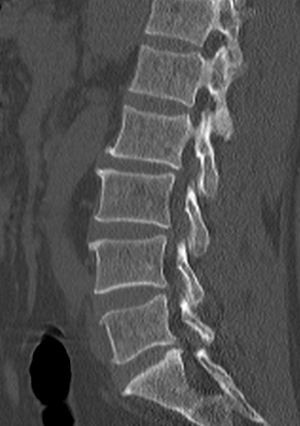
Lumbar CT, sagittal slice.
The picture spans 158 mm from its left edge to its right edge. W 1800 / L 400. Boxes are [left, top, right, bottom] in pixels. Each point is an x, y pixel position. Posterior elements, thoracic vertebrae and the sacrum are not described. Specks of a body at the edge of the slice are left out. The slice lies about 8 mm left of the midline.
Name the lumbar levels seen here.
L1, L2, L3, L4 and L5.
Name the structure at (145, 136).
The L2 vertebral body.
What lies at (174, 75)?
The L1 vertebral body.
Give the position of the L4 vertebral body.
Box [96, 237, 165, 293].
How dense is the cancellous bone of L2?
Trabecular attenuation at L2 is about 190 HU.